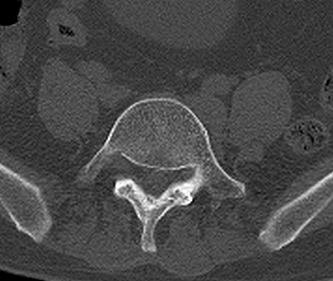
CT of the lumbar spine, axial slice.
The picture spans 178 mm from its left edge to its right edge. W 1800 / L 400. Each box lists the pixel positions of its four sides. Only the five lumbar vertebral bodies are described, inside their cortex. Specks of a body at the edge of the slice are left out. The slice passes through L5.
- The slice cuts through the L5 vertebral body.
- Here it is about 57 mm across and 36 mm from front to back.
- Trabecular attenuation at L5 is about 160 HU.
Position of the L5 vertebral body: box left=106, top=100, right=213, bottom=168.